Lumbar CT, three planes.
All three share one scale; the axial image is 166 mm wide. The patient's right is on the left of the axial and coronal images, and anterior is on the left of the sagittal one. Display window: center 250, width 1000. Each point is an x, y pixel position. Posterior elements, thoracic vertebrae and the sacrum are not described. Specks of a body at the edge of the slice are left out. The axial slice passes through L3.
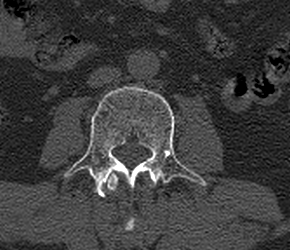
Image 1, axial: L3 vertebral body at (129, 111).
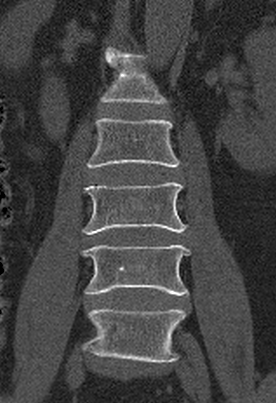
Image 2, coronal: L1 vertebral body at (133, 87); L2 vertebral body at (148, 142); L3 vertebral body at (113, 206); L4 vertebral body at (133, 266); L5 vertebral body at (144, 335).
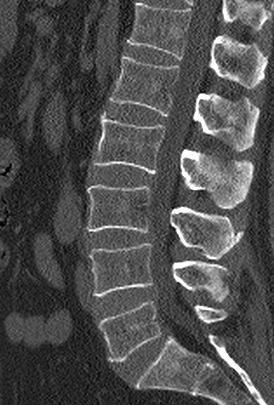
Image 3, sagittal: L1 vertebral body at (140, 83); L2 vertebral body at (132, 145); L3 vertebral body at (110, 207); L4 vertebral body at (113, 268); L5 vertebral body at (124, 332).
The cancellous bone measures about 110 HU at L1, 100 HU at L2, 100 HU at L3, 100 HU at L4 and 120 HU at L5. The angle between the upper endplate of L1 and the lower endplate of L5 is about 45°. Heights of L4 within the cortex: about 25 mm anterior, 21 mm central, 23 mm posterior. Inside its endplates, L1 is about 26 mm high at the front, 22 mm centrally and 27 mm at the back.